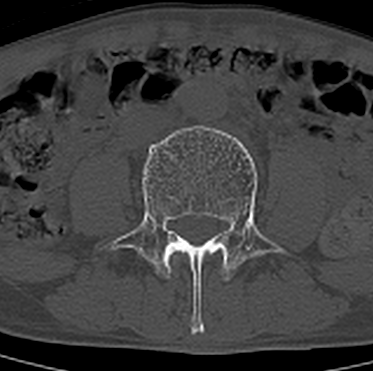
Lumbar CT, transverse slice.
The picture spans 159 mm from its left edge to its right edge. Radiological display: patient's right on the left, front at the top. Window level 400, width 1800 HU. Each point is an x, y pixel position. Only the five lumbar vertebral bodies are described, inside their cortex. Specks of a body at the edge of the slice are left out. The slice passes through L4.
Findings: The L4 vertebral body is shown. Cross-sectional area of the cancellous bone of L4: about 14.9 cm².
Body of L4: (209, 171).